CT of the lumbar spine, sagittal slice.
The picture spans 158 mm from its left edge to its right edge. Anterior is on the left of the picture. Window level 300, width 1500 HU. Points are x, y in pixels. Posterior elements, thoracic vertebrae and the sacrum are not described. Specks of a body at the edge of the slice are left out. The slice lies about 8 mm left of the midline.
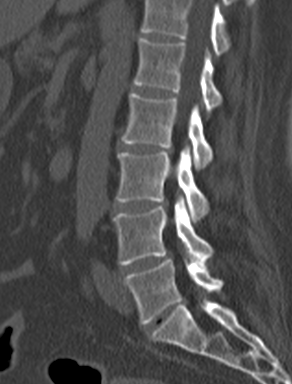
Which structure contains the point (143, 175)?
The body of L3.
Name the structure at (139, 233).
The body of L4.
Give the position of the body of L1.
(160, 61).
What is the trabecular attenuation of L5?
Mean attenuation inside L5: about 160 HU.